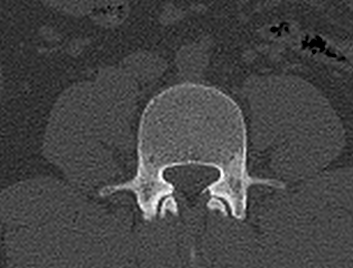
CT of the lumbar spine, transverse slice.
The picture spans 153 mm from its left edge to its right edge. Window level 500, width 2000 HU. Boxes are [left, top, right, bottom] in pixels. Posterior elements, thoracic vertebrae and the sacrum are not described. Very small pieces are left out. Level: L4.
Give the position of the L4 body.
Box [140, 84, 246, 170].
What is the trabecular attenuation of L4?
The cancellous bone of L4 measures about 240 HU.